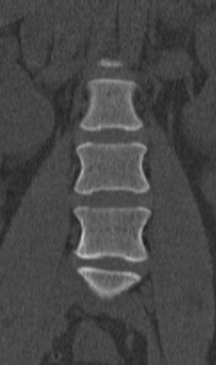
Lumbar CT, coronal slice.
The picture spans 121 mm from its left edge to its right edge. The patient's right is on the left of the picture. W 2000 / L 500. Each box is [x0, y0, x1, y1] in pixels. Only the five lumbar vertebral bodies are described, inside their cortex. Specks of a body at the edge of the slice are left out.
The slice shows the L2, L3, L4 and L5 vertebral bodies. The cancellous bone measures about 240 HU at L2, 220 HU at L3 and 230 HU at L4.
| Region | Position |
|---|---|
| L2 body | box [83, 81, 138, 130] |
| L3 body | box [77, 145, 147, 194] |
| L4 body | box [76, 208, 148, 260] |
| L5 body | box [87, 271, 136, 292] |